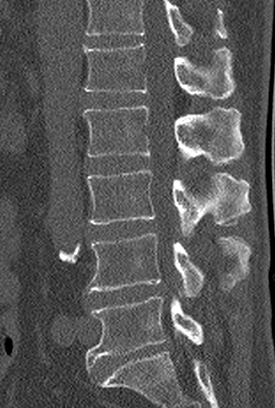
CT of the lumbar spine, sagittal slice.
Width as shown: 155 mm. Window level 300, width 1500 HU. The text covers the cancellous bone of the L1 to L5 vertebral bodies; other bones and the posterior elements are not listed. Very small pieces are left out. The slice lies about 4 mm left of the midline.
- Lumbar vertebral bodies on this slice: L1, L2, L3, L4 and L5.
- Trabecular attenuation: 90 HU at L1, 110 HU at L2, 100 HU at L3, 80 HU at L4 and 90 HU at L5.
- Lordosis from the top of L1 to the bottom of L5 measures about 10°.